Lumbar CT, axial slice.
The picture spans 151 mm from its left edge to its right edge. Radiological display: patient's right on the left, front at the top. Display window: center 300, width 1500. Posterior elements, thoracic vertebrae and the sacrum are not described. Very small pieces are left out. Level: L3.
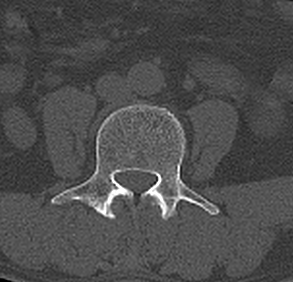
The slice cuts through the L3 vertebral body. Cross-sectional area of the cancellous bone of L3: about 12.9 cm². Mean attenuation inside L3: about 110 HU.